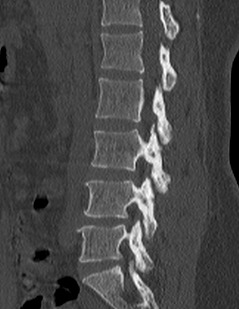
Lumbar spine CT, 5 sagittal slices.
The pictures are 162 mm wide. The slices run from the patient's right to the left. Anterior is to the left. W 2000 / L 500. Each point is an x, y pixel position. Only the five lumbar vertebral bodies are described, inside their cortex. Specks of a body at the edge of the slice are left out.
Image 1, 12 mm right of the midline: body of L1 at (122, 51); body of L2 at (119, 99); body of L3 at (119, 150); body of L4 at (107, 198); body of L5 at (99, 242).
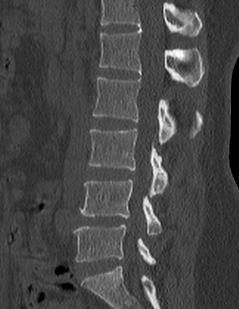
Image 2, 6 mm right of the midline: body of L1 at (119, 51); body of L2 at (116, 98); body of L3 at (113, 149); body of L4 at (103, 198); body of L5 at (93, 242).
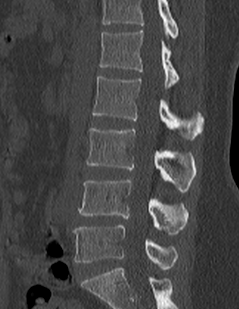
Image 3, near the midline: body of L1 at (121, 51); body of L2 at (115, 98); body of L3 at (108, 146); body of L4 at (100, 198); body of L5 at (93, 243).
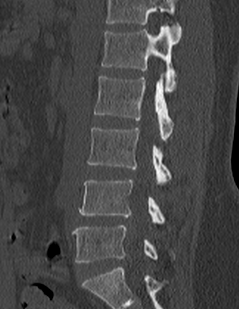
Image 4, 6 mm left of the midline: body of L1 at (126, 50); body of L2 at (121, 98); body of L3 at (112, 147); body of L4 at (101, 198); body of L5 at (93, 243).
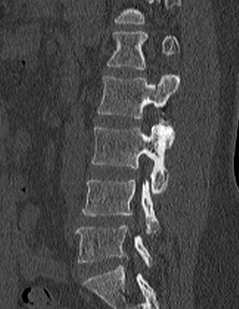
Image 5, 12 mm left of the midline: body of L1 at (128, 55); body of L2 at (123, 96); body of L3 at (114, 146); body of L4 at (105, 198); body of L5 at (96, 242).
The cancellous bone measures about 180 HU at L1, 170 HU at L2, 180 HU at L3, 180 HU at L4 and 190 HU at L5. The angle from the top of L1 to the bottom of L5 measures less than 10°. Inside its endplates, L4 is about 22 mm high at the front, 21 mm centrally and 23 mm at the back. Heights of L2 within the cortex: about 26 mm anterior, 24 mm central, 26 mm posterior.